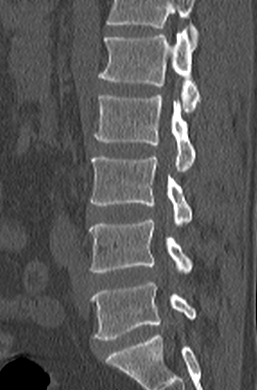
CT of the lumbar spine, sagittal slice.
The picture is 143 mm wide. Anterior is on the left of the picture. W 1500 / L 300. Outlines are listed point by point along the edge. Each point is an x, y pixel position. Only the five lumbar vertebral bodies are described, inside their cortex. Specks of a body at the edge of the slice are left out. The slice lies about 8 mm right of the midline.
The body of L1 is at outline 157,37 165,41 161,84 115,82 103,76 111,59 107,39.
The body of L2 is at outline 103,97 130,100 159,98 155,121 156,143 99,140 97,136 103,116 100,99.
Position of the body of L3: outline 97,158 131,163 153,159 152,204 95,204.
The body of L4 is at outline 150,221 152,227 147,247 152,258 151,264 93,270 96,245 93,228 136,226.
The body of L5 is at outline 150,283 154,285 152,303 158,322 139,323 111,339 100,339 102,324 95,298 101,292 120,292.
- The slice shows the L1, L2, L3, L4 and L5 vertebral bodies.
- The cancellous bone measures about 190 HU at L1, 180 HU at L2, 180 HU at L3, 170 HU at L4 and 170 HU at L5.